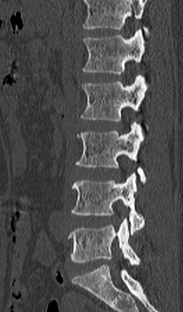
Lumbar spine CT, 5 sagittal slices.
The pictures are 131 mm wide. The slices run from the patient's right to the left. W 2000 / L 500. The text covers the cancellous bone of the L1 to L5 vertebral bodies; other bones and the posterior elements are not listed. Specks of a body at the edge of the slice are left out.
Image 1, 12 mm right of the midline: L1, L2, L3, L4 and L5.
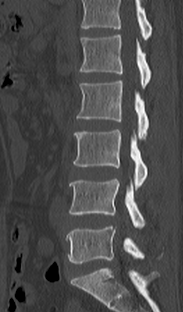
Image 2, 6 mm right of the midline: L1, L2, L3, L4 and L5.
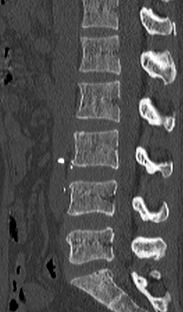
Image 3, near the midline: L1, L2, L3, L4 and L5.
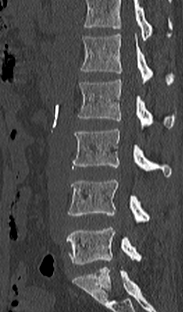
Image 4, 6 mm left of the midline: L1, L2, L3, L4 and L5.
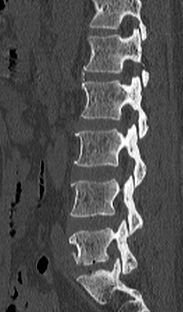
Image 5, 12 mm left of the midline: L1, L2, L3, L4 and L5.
Summary: The cancellous bone measures about 250 HU at L1, 260 HU at L2, 250 HU at L3, 260 HU at L4 and 290 HU at L5. The angle between the upper endplate of L1 and the lower endplate of L5 is under 10°. Inside its endplates, L1 is about 24 mm high at the front, 23 mm centrally and 25 mm at the back. Inside its endplates, L2 is about 25 mm high at the front, 24 mm centrally and 28 mm at the back.